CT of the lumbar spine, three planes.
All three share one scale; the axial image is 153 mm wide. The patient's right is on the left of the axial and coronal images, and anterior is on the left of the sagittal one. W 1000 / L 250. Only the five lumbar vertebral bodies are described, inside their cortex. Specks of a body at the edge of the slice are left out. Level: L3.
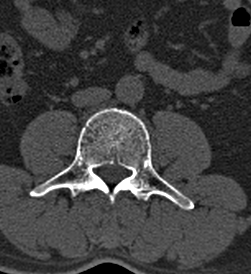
Image 1, axial: L3, about 160 HU.
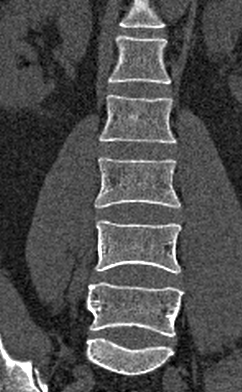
Image 2, coronal: L1, L2, L3, L4 and L5.
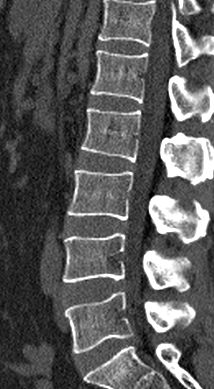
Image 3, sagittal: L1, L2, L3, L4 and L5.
Trabecular attenuation: 160 HU at L1, 160 HU at L2, 150 HU at L3, 160 HU at L4 and 150 HU at L5. Lordosis from the top of L1 to the bottom of L5 measures about 25°. Heights of L1 within the cortex: about 26 mm anterior, 23 mm central, 26 mm posterior. Inside its endplates, L3 is about 26 mm high at the front, 23 mm centrally and 26 mm at the back.